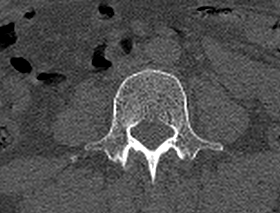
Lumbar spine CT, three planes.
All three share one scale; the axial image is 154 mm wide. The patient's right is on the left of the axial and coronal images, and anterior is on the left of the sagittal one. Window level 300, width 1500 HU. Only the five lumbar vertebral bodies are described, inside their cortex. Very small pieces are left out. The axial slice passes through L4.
Image 1, axial: L4, about 180 HU.
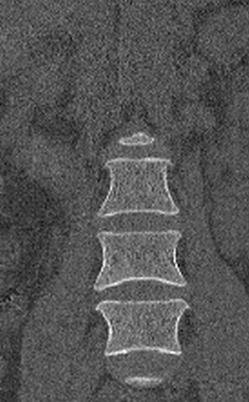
Image 2, coronal: L2, L3, L4 and L5.
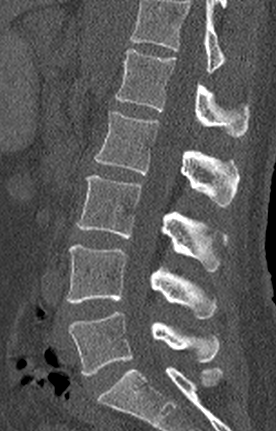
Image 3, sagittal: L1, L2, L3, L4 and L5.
The cancellous bone measures about 170 HU at L1, 190 HU at L2, 180 HU at L3, 180 HU at L4 and 190 HU at L5. The angle between the upper endplate of L1 and the lower endplate of L5 is about 35°. Inside its endplates, L5 is about 29 mm high at the front, 21 mm centrally and 25 mm at the back. Inside its endplates, L1 is about 27 mm high at the front, 25 mm centrally and 27 mm at the back.